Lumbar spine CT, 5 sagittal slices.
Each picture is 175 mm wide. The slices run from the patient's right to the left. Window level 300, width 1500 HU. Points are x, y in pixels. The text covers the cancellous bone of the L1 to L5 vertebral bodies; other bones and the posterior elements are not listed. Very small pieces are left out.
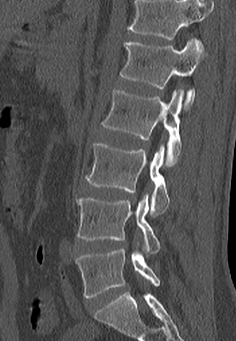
Image 1, 12 mm right of the midline: body of L1 at (152, 64); body of L2 at (133, 114); body of L3 at (120, 168); body of L4 at (100, 219); body of L5 at (100, 271).
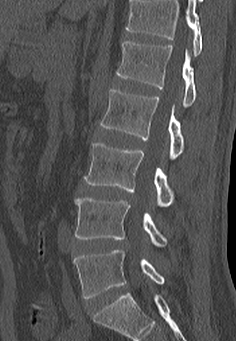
Image 2, 6 mm right of the midline: body of L1 at (147, 63); body of L2 at (131, 113); body of L3 at (110, 166); body of L4 at (96, 219); body of L5 at (97, 272).
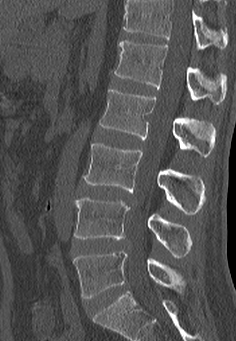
Image 3, near the midline: body of L1 at (139, 62); body of L2 at (126, 112); body of L3 at (110, 166); body of L4 at (96, 219); body of L5 at (97, 272).
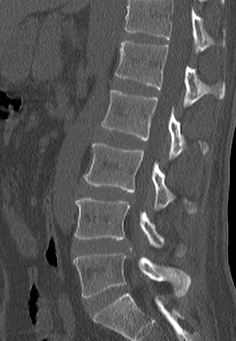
Image 4, 6 mm left of the midline: body of L1 at (145, 63); body of L2 at (130, 113); body of L3 at (114, 167); body of L4 at (97, 219); body of L5 at (97, 272).
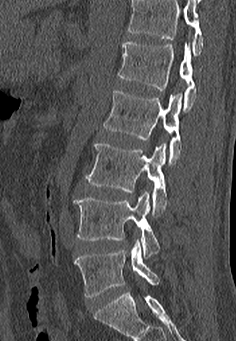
Image 5, 12 mm left of the midline: body of L1 at (148, 64); body of L2 at (131, 114); body of L3 at (118, 168); body of L4 at (100, 219); body of L5 at (100, 271).
The cancellous bone measures about 120 HU at L1, 130 HU at L2, 120 HU at L3, 120 HU at L4 and 130 HU at L5. Lordosis from the top of L1 to the bottom of L5 measures about 30°. Inside its endplates, L3 is about 30 mm high at the front, 25 mm centrally and 29 mm at the back. Heights of L5 within the cortex: about 30 mm anterior, 23 mm central, 23 mm posterior.